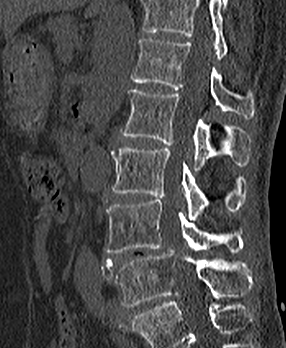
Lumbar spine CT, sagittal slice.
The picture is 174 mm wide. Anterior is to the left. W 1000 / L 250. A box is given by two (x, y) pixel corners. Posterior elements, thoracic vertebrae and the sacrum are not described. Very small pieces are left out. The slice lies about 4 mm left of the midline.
- The slice shows the L1, L2, L3, L4 and L5 vertebral bodies.
- The angle between the upper endplate of L1 and the lower endplate of L5 is about 25°.
- Heights of L4 within the cortex: about 28 mm anterior, 25 mm central, 26 mm posterior.
The L1 body is at box (132, 41)-(188, 88).
Position of the L2 body: box (124, 91)-(177, 142).
Position of the L3 body: box (114, 150)-(167, 196).
L4 body: box (109, 203)-(160, 252).
Position of the L5 body: box (118, 255)-(174, 305).